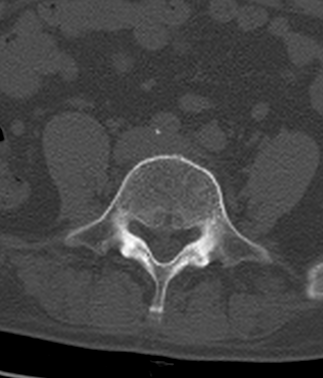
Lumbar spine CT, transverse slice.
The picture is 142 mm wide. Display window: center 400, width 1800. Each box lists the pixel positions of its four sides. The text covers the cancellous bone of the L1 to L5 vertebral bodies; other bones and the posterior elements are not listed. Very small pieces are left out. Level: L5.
L5 vertebral body: box left=111, top=158, right=226, bottom=229.
- The slice cuts through the L5 vertebral body.
- Here it is about 51 mm across and 31 mm from front to back.
- Mean attenuation inside L5: about 130 HU.